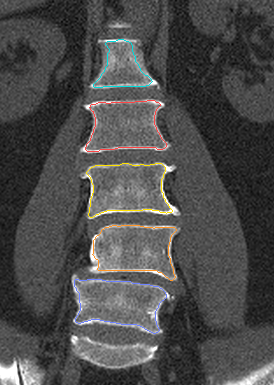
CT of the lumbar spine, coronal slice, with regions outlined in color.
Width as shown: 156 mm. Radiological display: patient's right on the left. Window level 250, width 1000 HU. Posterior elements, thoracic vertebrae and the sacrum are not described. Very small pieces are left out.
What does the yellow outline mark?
The cancellous bone of the L3 body.
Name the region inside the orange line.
The cancellous bone of the L4 body. Trabecular attenuation at L4 is about 210 HU.
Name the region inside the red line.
The cancellous bone of the L2 body.
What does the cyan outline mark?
The cancellous bone of the L1 body. Mean attenuation inside L1: about 180 HU.
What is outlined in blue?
The cancellous bone of the L5 body. Trabecular attenuation at L5 is about 200 HU.